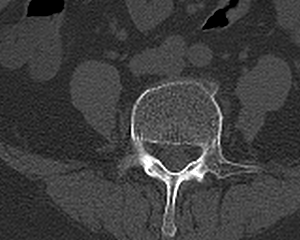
CT of the lumbar spine, axial slice.
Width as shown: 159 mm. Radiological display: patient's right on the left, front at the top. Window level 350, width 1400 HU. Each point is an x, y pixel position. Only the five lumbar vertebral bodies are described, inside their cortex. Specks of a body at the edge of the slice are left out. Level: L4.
Findings: The slice cuts through the L4 vertebral body. It measures about 46 mm across and 36 mm from front to back on this slice. Trabecular attenuation at L4 is about 90 HU.
Position of the L4 vertebral body: (186, 112).